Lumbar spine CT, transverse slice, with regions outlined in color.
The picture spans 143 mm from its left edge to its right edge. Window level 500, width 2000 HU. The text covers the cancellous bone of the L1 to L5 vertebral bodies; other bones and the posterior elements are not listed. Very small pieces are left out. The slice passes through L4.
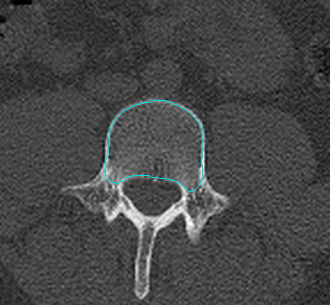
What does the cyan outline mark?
The cancellous bone of the L4 body. Mean attenuation inside L4: about 180 HU.